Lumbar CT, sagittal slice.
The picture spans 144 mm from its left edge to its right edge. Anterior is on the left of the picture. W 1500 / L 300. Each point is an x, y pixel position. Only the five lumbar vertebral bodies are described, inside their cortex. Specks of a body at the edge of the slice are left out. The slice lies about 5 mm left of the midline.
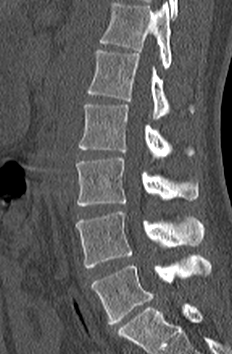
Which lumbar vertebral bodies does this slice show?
L1, L2, L3, L4 and L5.
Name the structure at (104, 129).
The L2 body.
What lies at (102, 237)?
The L4 body.
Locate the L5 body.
(121, 292).
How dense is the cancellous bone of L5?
The cancellous bone of L5 measures about 220 HU.